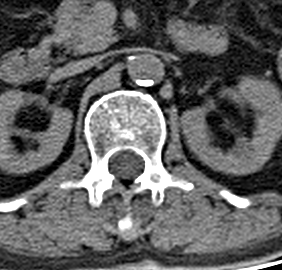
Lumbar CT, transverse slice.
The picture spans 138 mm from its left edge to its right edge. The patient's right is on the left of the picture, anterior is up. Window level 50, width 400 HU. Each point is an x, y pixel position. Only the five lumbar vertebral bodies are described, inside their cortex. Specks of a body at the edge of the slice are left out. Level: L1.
The slice cuts through the L1 vertebral body. Cross-sectional area of the cancellous bone of L1: about 9.1 cm². Trabecular attenuation at L1 is about 120 HU.
The body of L1 is at (123, 120).